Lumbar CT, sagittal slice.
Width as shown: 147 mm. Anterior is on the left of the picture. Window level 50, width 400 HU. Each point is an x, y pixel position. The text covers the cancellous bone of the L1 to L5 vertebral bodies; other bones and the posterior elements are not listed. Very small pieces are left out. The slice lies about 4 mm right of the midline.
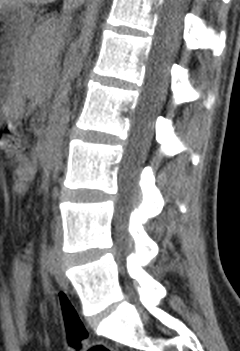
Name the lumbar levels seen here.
L1, L2, L3, L4 and L5.
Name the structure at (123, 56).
The L1 vertebral body.
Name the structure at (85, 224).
The L4 vertebral body.
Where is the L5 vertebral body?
(97, 285).
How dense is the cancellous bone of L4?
Mean attenuation inside L4: about 230 HU.